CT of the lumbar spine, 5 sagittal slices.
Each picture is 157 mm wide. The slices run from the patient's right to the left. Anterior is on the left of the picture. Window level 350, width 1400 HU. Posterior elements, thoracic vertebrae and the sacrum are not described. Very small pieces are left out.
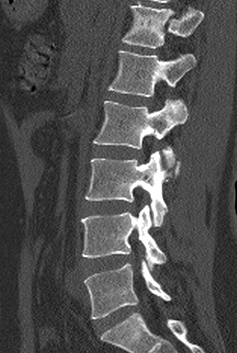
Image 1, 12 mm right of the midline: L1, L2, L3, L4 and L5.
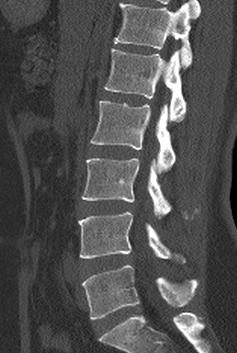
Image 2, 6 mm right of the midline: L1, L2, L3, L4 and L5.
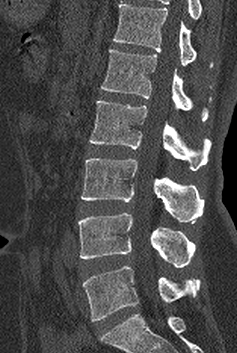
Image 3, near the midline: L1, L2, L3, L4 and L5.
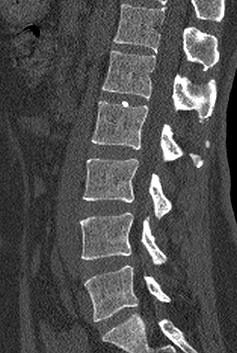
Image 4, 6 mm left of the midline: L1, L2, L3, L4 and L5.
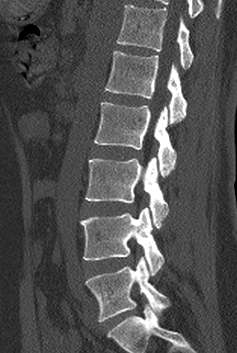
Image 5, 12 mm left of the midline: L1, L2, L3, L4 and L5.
Trabecular attenuation: 230 HU at L1, 240 HU at L2, 240 HU at L3, 250 HU at L4 and 250 HU at L5. Lordosis from the top of L1 to the bottom of L5 measures about 30°. Inside its endplates, L3 is about 26 mm high at the front, 24 mm centrally and 26 mm at the back. Heights of L1 within the cortex: about 27 mm anterior, 24 mm central, 26 mm posterior.